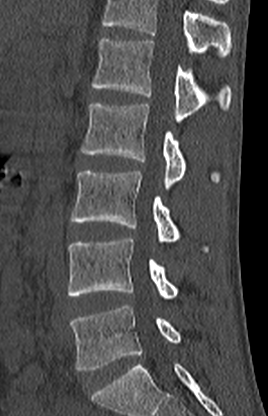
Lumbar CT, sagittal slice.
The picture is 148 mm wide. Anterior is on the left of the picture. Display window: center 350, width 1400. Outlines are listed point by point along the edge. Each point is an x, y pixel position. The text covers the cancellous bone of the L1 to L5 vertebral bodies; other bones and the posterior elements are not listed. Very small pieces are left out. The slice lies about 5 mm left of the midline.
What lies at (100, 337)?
The L5 vertebral body.
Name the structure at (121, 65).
The L1 vertebral body.
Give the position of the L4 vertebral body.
Outline 120,241 133,242 128,266 131,290 70,292 72,245.
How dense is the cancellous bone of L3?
The cancellous bone of L3 measures about 190 HU.